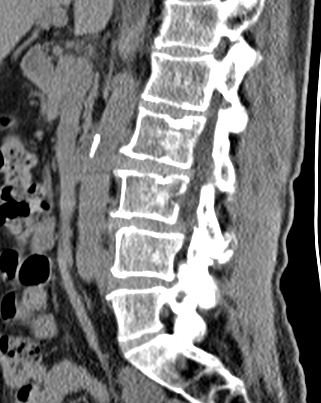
Lumbar CT, sagittal slice.
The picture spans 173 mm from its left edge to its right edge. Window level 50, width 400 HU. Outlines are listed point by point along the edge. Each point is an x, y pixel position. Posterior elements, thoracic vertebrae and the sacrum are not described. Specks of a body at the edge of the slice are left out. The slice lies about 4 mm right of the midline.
- The slice shows the L1, L2, L3, L4 and L5 vertebral bodies.
L1 vertebral body: outline 157,55 169,59 211,59 213,73 204,107 193,107 185,102 181,105 160,102 145,96 156,73.
Position of the L2 vertebral body: outline 143,113 162,118 172,129 184,131 190,130 194,118 201,120 200,129 189,146 187,164 179,165 166,157 154,159 133,153 133,147 141,138 140,121.
The L3 vertebral body is at outline 129,172 155,176 160,183 168,181 173,176 185,179 182,189 169,198 174,203 173,220 157,215 122,216 119,213 126,188 124,174.
Position of the L4 vertebral body: outline 126,230 151,233 154,236 180,236 178,247 170,259 170,276 151,271 121,274 114,271 118,261 120,234.
Position of the L5 vertebral body: outline 139,291 162,291 165,295 157,309 159,327 123,339 120,315 111,297.